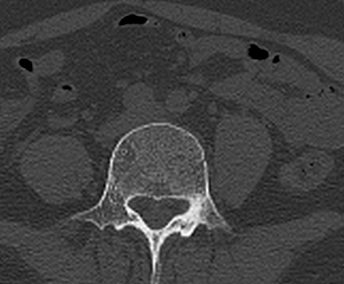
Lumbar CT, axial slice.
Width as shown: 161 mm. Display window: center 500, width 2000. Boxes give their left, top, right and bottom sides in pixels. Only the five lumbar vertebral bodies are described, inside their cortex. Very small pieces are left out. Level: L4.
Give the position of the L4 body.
Box left=110, top=125, right=206, bottom=198.
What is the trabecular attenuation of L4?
The cancellous bone of L4 measures about 170 HU.